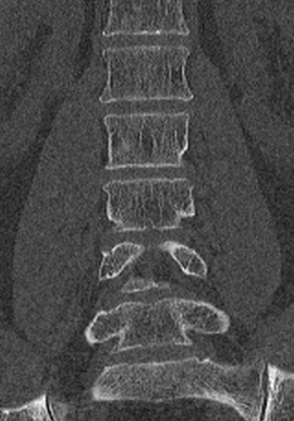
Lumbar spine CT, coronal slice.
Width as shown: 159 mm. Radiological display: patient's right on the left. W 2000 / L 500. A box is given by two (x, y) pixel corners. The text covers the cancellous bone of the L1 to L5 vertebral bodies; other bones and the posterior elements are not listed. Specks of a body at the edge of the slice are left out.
The slice cuts through L1, L2, L3, L4 and L5. Trabecular attenuation: 100 HU at L1, 160 HU at L2, 120 HU at L3 and 110 HU at L5.
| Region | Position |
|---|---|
| body of L1 | box (103, 47)-(190, 101) |
| body of L2 | box (106, 114)-(188, 168) |
| body of L3 | box (107, 180)-(192, 228) |
| body of L4 | box (103, 245)-(136, 273); box (129, 285)-(144, 289); box (177, 249)-(193, 267) |
| body of L5 | box (99, 300)-(205, 348) |